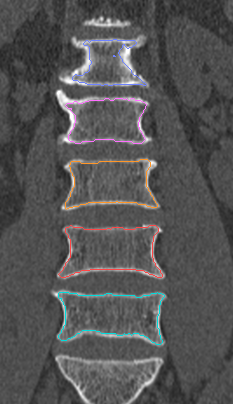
Lumbar CT, coronal slice, with colored outlines.
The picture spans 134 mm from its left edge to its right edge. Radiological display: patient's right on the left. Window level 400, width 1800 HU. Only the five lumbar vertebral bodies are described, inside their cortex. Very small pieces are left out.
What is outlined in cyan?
The L5 body.
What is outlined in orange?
The L3 body. Mean attenuation inside L3: about 140 HU.
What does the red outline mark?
The cancellous bone of the L4 body. Mean attenuation inside L4: about 110 HU.
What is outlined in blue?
The L1 body.
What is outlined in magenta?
The cancellous bone of the L2 body. The cancellous bone of L2 measures about 140 HU.